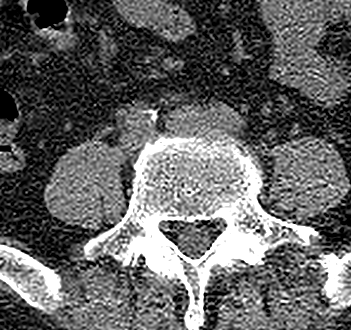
Lumbar spine CT, axial slice.
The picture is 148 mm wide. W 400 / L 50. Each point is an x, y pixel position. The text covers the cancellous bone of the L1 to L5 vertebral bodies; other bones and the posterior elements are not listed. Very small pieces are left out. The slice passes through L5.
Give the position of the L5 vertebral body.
(187, 179).
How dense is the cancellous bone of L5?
Mean attenuation inside L5: about 110 HU.